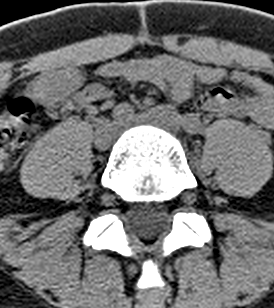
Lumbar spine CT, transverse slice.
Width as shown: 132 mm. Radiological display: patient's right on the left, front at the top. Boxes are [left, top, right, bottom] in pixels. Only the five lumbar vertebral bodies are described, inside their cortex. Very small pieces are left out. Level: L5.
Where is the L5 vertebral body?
Box [105, 131, 191, 198].